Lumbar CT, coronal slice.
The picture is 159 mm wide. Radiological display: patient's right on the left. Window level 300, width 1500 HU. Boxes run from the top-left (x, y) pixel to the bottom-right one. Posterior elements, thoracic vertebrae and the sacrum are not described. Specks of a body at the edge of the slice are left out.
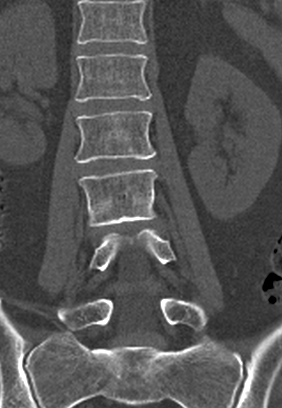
The slice shows the L1, L2, L3 and L4 vertebral bodies. The cancellous bone measures about 140 HU at L1, 130 HU at L2 and 170 HU at L3.
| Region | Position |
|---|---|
| body of L1 | box (77, 54) to (149, 101) |
| body of L2 | box (78, 113) to (152, 161) |
| body of L3 | box (82, 172) to (153, 225) |
| body of L4 | box (98, 240) to (112, 260); box (150, 238) to (163, 253) |